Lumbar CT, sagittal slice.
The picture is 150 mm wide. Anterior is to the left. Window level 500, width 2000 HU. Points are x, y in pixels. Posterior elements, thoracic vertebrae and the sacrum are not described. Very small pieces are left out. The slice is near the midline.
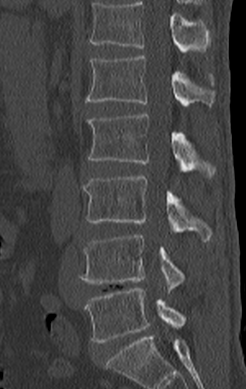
- Lumbar vertebral bodies on this slice: L1, L2, L3, L4 and L5.
- The cancellous bone measures about 100 HU at L1, 80 HU at L2, 100 HU at L3, 90 HU at L4 and 100 HU at L5.
- Inside its endplates, L1 is about 24 mm high at the front, 24 mm centrally and 26 mm at the back.
L1 vertebral body: (115, 79).
L2 vertebral body: (115, 138).
L3 vertebral body: (121, 199).
L4 vertebral body: (108, 259).
L5 vertebral body: (113, 316).